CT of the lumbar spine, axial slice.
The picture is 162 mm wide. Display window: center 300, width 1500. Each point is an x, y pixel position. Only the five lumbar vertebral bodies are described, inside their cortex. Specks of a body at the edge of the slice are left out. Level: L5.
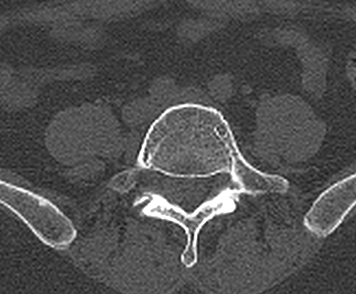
- The L5 vertebral body is shown.
- Here it is about 47 mm across and 31 mm from front to back.
- Trabecular attenuation at L5 is about 170 HU.
The body of L5 is at (190, 141).